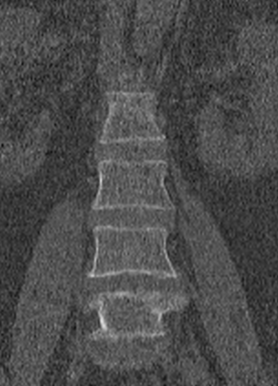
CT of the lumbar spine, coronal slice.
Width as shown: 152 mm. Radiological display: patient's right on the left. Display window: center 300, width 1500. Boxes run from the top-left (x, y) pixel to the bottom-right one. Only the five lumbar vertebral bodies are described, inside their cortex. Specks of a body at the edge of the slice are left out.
Findings: The slice cuts through L2, L3, L4 and L5. Trabecular attenuation: 90 HU at L2, 100 HU at L3, 110 HU at L4 and 100 HU at L5.
The body of L2 is at box (104, 93) to (161, 142).
Body of L3: box (95, 162) to (171, 208).
Body of L4: box (93, 228) to (175, 277).
The body of L5 is at box (93, 293) to (176, 337).